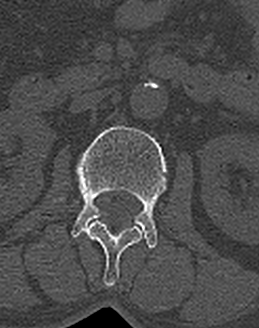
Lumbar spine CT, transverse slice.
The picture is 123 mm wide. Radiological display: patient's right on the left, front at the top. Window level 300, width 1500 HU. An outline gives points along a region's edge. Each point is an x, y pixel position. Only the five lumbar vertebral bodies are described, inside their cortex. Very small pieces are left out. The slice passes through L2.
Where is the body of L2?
Outline 119,127 144,134 159,149 161,188 151,202 126,187 86,193 86,155 103,134.
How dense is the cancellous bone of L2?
Trabecular attenuation at L2 is about 100 HU.